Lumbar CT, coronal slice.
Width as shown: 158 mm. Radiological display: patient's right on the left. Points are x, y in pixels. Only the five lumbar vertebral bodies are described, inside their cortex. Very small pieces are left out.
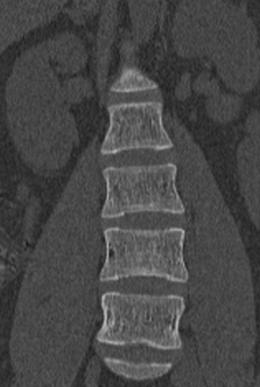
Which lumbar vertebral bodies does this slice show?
L1, L2, L3, L4 and L5.
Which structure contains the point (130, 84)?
The L1 vertebral body.
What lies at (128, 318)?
The L5 vertebral body.
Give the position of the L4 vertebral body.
(129, 252).